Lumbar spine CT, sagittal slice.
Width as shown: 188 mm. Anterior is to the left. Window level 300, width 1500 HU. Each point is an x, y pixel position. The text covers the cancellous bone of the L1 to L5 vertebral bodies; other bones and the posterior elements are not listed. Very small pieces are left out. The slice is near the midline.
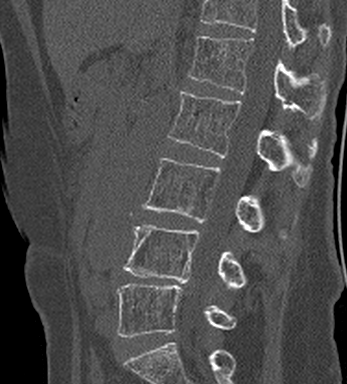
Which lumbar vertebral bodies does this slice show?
L1, L2, L3, L4 and L5.
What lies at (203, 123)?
The L2 body.
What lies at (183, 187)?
The L3 body.
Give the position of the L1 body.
(221, 62).
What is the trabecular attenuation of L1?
The cancellous bone of L1 measures about 90 HU.